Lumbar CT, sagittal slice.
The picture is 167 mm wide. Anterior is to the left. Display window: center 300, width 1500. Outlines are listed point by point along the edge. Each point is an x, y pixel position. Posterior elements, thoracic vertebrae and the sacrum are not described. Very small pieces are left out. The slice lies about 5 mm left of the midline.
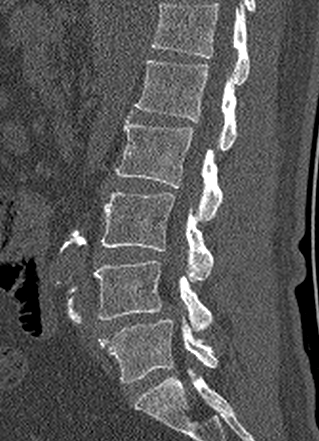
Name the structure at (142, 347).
The L5 vertebral body.
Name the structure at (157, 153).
The L2 vertebral body.
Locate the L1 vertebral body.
Outline (150, 62) (206, 67) (196, 119) (139, 108).
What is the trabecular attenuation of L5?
The cancellous bone of L5 measures about 210 HU.
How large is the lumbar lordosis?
Lordosis from the top of L1 to the bottom of L5 measures about 25°.